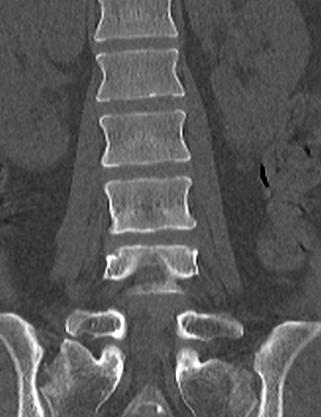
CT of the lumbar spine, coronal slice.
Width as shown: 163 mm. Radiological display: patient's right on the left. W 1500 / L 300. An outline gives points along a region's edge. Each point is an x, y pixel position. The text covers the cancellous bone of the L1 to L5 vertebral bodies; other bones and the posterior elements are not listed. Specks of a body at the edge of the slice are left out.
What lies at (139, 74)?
The L1 body.
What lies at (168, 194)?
The L3 body.
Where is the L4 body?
Outline (123, 249) (143, 249) (145, 255) (141, 255) (128, 271) (116, 275) (110, 272) (110, 261); outline (175, 248) (183, 248) (194, 254) (194, 270) (191, 273) (174, 272) (159, 255) (154, 254) (156, 249).
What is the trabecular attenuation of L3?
Trabecular attenuation at L3 is about 230 HU.